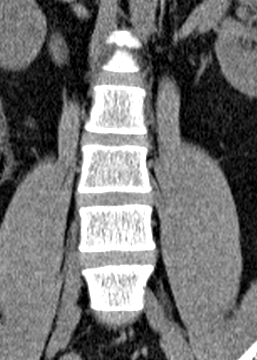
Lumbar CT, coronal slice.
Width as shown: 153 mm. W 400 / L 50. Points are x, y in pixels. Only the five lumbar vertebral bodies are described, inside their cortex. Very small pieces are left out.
Findings: Lumbar vertebral bodies on this slice: L1, L2, L3, L4 and L5.
The L1 body is at (121, 64).
Position of the L2 body: (118, 111).
The L3 body is at (107, 168).
Position of the L4 body: (112, 227).
Position of the L5 body: (115, 288).